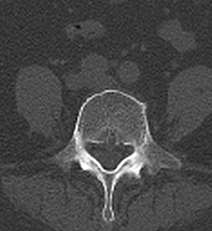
Lumbar CT, 5 axial slices.
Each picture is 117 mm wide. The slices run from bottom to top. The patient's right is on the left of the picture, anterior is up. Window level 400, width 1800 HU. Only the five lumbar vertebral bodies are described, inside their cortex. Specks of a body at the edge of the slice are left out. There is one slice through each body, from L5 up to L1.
Image 1, axial: L5, about 140 HU.
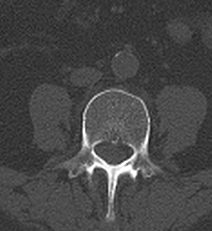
Image 2, axial: L4, about 150 HU.
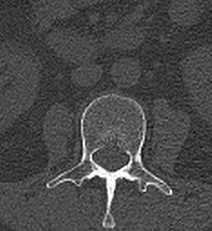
Image 3, axial: L3, about 130 HU.
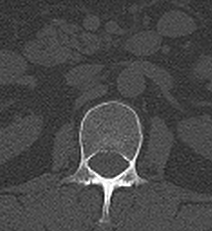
Image 4, axial: L2, about 150 HU.
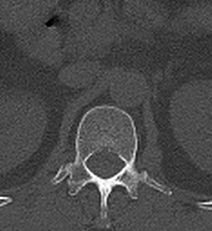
Image 5, axial: L1, about 160 HU.
Summary: The cancellous bone measures about 130 HU at L1, 120 HU at L2, 120 HU at L3, 120 HU at L4 and 120 HU at L5.